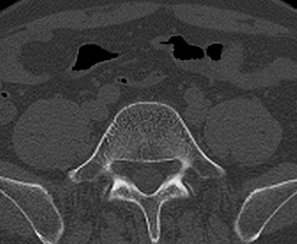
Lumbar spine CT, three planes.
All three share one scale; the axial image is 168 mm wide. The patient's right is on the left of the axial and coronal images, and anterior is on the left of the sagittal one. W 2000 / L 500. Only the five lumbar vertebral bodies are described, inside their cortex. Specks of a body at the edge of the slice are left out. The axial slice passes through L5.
Image 1, axial: L5, about 110 HU.
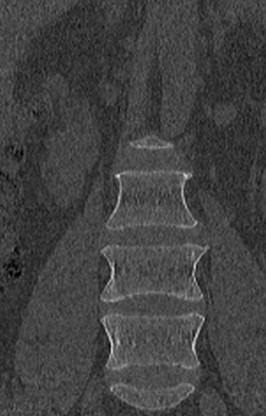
Image 2, coronal: L2, L3, L4 and L5.
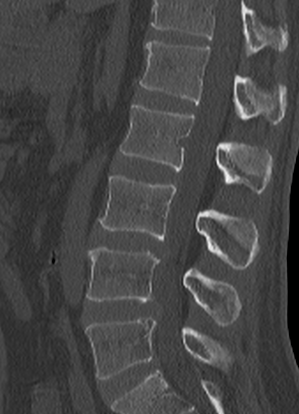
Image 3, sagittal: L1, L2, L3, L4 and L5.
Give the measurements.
- Trabecular attenuation: 120 HU at L1, 130 HU at L2, 120 HU at L3, 120 HU at L4 and 130 HU at L5.
- Lordosis from the top of L1 to the bottom of L5 measures about 30°.
- Heights of L4 within the cortex: about 30 mm anterior, 26 mm central, 26 mm posterior.
- Heights of L1 within the cortex: about 26 mm anterior, 26 mm central, 30 mm posterior.